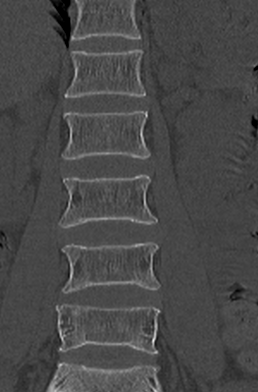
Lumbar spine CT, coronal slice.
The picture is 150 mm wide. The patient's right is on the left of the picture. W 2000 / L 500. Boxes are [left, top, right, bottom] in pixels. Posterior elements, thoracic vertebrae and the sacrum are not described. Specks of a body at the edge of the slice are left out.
- The slice cuts through L1, L2, L3, L4 and L5.
- Trabecular attenuation: 100 HU at L1, 100 HU at L2, 90 HU at L3, 90 HU at L4 and 140 HU at L5.
The L1 body is at box [68, 51, 144, 96].
L2 body: box [64, 112, 149, 158].
The L3 body is at box [61, 176, 156, 227].
Position of the L4 body: box [65, 243, 158, 292].
Position of the L5 body: box [58, 305, 157, 353].